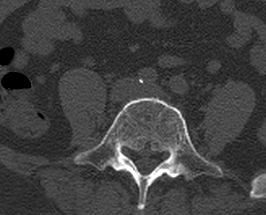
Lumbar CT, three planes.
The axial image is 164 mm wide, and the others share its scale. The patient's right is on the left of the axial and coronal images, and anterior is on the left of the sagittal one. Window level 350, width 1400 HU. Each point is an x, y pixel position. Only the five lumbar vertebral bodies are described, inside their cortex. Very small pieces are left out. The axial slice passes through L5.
Image 1, axial: L5 vertebral body at (148, 124).
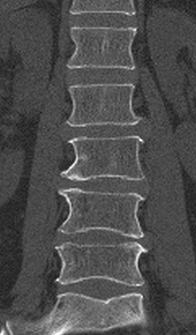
Image 2, coronal: L1 vertebral body at (97, 46); L2 vertebral body at (93, 104); L3 vertebral body at (97, 156); L4 vertebral body at (117, 212); L5 vertebral body at (81, 261).
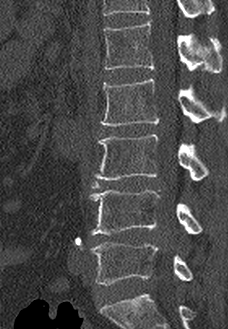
Image 3, sagittal: L1 vertebral body at (127, 47); L2 vertebral body at (127, 104); L3 vertebral body at (125, 156); L4 vertebral body at (121, 210); L5 vertebral body at (116, 261).
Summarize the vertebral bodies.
Trabecular attenuation: 120 HU at L1, 120 HU at L2, 110 HU at L3, 100 HU at L4 and 110 HU at L5. The angle between the upper endplate of L1 and the lower endplate of L5 is under 10°. Inside its endplates, L1 is about 24 mm high at the front, 23 mm centrally and 25 mm at the back. Heights of L2 within the cortex: about 24 mm anterior, 23 mm central, 25 mm posterior.